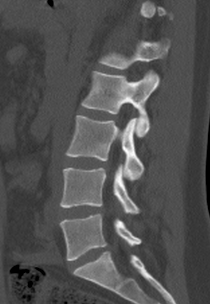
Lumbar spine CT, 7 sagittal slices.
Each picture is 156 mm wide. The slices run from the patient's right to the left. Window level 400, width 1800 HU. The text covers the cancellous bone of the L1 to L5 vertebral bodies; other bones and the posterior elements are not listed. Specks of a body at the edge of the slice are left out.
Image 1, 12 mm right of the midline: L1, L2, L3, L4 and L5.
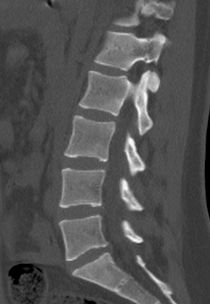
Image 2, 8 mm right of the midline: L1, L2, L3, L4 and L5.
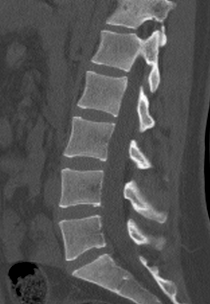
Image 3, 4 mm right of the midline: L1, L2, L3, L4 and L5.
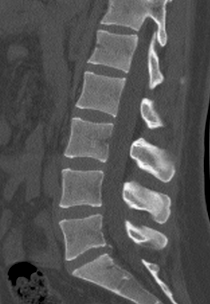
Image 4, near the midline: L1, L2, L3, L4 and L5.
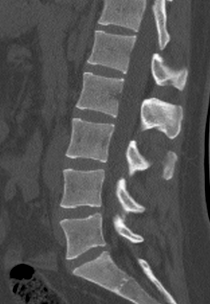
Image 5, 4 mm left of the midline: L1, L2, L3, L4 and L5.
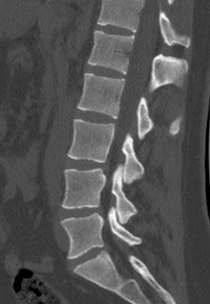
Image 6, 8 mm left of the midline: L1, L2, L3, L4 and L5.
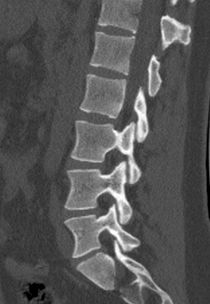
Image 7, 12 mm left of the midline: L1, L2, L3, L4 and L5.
Summary: Trabecular attenuation: 270 HU at L1, 280 HU at L2, 270 HU at L3, 260 HU at L4 and 270 HU at L5. The angle between the upper endplate of L1 and the lower endplate of L5 is about 30°. Heights of L5 within the cortex: about 30 mm anterior, 21 mm central, 22 mm posterior. Heights of L1 within the cortex: about 23 mm anterior, 23 mm central, 26 mm posterior.